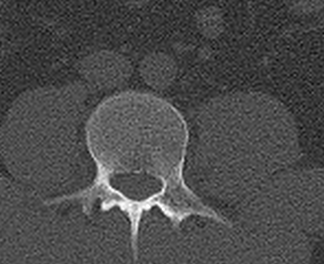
Lumbar CT, axial slice.
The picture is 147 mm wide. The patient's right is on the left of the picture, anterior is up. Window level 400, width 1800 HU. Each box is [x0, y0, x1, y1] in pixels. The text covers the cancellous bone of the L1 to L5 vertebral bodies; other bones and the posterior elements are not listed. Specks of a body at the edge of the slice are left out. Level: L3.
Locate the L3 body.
Box [88, 94, 186, 184].
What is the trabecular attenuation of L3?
The cancellous bone of L3 measures about 180 HU.